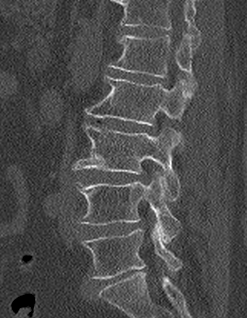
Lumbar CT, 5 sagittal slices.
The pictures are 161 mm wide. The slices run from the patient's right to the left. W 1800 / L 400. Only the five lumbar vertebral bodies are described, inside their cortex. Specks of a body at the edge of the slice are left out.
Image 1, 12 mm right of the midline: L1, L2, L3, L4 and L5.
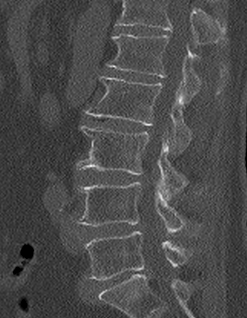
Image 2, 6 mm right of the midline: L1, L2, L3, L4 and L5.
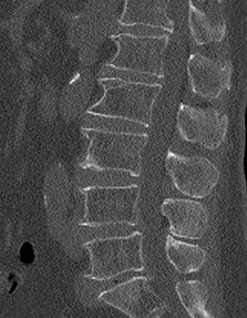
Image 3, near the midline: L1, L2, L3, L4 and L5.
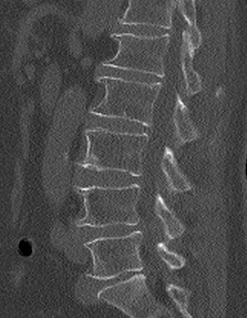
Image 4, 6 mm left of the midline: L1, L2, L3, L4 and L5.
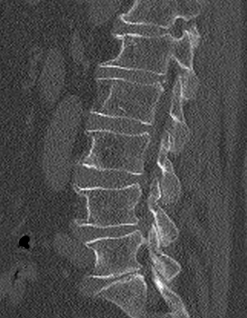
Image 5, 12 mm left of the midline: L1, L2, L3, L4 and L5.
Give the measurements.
Summary: The cancellous bone measures about 60 HU at L1, 60 HU at L2, 70 HU at L3, 60 HU at L4 and 70 HU at L5. The angle between the upper endplate of L1 and the lower endplate of L5 is about 20°. Heights of L2 within the cortex: about 24 mm anterior, 24 mm central, 27 mm posterior. Inside its endplates, L1 is about 23 mm high at the front, 22 mm centrally and 26 mm at the back.